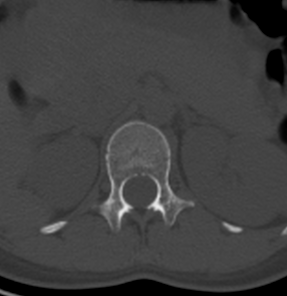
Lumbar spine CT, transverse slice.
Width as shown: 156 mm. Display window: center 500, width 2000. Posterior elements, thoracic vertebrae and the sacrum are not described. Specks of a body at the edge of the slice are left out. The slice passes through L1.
The L1 vertebral body is shown. Here it is about 33 mm across and 33 mm from front to back. Mean attenuation inside L1: about 200 HU.